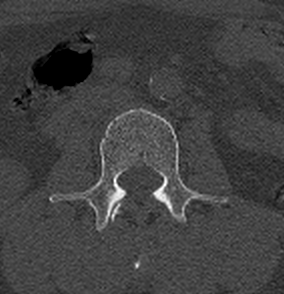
Lumbar CT, axial slice.
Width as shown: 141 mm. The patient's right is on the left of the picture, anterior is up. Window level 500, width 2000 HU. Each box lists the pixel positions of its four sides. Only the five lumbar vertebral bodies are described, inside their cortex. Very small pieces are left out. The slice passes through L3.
Findings: The slice cuts through the L3 vertebral body. It measures about 36 mm across and 34 mm from front to back on this slice. Mean attenuation inside L3: about 180 HU.
Body of L3: box left=104, top=112, right=176, bottom=180.